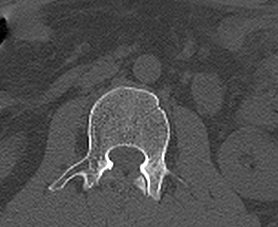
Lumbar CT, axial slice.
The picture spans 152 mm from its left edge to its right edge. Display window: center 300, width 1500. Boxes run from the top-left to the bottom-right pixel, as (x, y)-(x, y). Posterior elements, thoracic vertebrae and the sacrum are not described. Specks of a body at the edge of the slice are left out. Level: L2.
The slice cuts through the L2 vertebral body. The cancellous bone of L2 covers about 12.4 cm² here. Mean attenuation inside L2: about 140 HU.
The L2 vertebral body is at box (90, 89)-(168, 161).